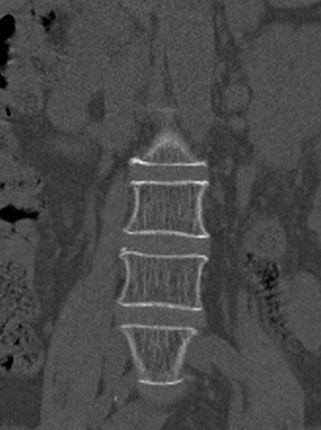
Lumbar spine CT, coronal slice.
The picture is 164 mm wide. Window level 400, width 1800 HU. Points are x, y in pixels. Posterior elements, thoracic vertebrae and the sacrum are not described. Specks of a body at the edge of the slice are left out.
The slice cuts through L2, L3, L4 and L5. The cancellous bone measures about 60 HU at L3, 60 HU at L4 and 60 HU at L5.
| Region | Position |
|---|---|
| body of L2 | (172, 155) |
| body of L3 | (174, 208) |
| body of L4 | (170, 280) |
| body of L5 | (158, 349) |